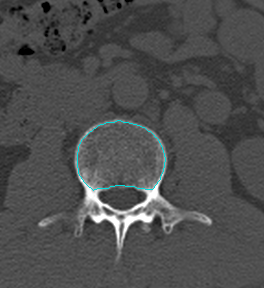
CT of the lumbar spine, axial slice, with outlines drawn in.
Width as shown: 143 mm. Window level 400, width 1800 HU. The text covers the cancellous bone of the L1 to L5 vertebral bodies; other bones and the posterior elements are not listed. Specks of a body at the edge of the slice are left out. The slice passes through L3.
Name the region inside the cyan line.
The body of L3. Trabecular attenuation at L3 is about 130 HU.